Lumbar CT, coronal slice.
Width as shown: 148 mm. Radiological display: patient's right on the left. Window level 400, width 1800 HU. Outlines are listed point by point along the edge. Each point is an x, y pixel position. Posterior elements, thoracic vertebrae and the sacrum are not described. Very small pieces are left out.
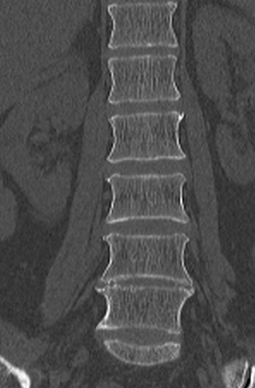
The slice shows the L1, L2, L3, L4 and L5 vertebral bodies.
The L1 vertebral body is at outline 152,56 175,57 172,81 178,99 110,101 115,79 109,61.
L2 vertebral body: outline 148,113 176,113 179,116 176,136 182,156 123,158 117,162 111,161 117,139 113,123 115,117.
L3 vertebral body: outline 112,177 183,177 180,203 187,221 173,217 122,217 109,222 115,202.
The L4 vertebral body is at outline 113,234 127,237 171,237 180,234 187,237 180,259 184,272 191,283 184,286 170,275 151,273 129,273 113,281 105,280 113,257 108,237.
Position of the L5 vertebral body: outline 111,283 123,287 187,286 178,312 179,331 147,326 105,327 110,304 104,289.